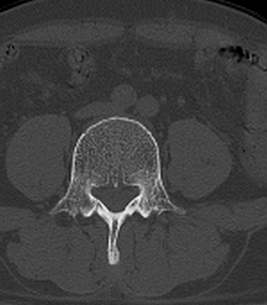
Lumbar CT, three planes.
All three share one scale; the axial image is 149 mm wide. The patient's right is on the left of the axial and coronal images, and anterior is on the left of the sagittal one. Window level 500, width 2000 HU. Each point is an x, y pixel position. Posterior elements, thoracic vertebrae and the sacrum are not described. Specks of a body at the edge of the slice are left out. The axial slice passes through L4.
Image 1, axial: L4 vertebral body at (117, 149).
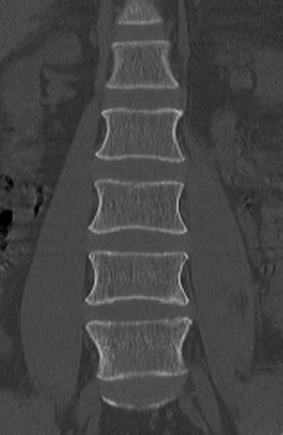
Image 2, coronal: L1 vertebral body at (139, 65); L2 vertebral body at (147, 134); L3 vertebral body at (122, 205); L4 vertebral body at (117, 274); L5 vertebral body at (126, 347).
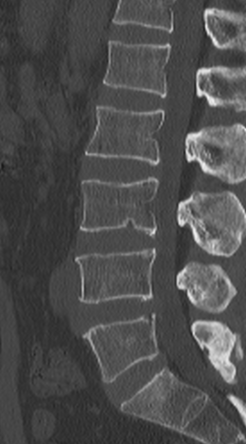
Image 3, sagittal: L1 vertebral body at (131, 66); L2 vertebral body at (125, 134); L3 vertebral body at (107, 205); L4 vertebral body at (105, 276); L5 vertebral body at (118, 345).
- The cancellous bone measures about 140 HU at L1, 140 HU at L2, 130 HU at L3, 140 HU at L4 and 160 HU at L5.
- Lordosis from the top of L1 to the bottom of L5 measures about 35°.
- Inside its endplates, L3 is about 28 mm high at the front, 20 mm centrally and 28 mm at the back.
- Heights of L5 within the cortex: about 31 mm anterior, 21 mm central, 22 mm posterior.